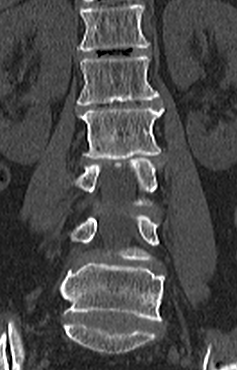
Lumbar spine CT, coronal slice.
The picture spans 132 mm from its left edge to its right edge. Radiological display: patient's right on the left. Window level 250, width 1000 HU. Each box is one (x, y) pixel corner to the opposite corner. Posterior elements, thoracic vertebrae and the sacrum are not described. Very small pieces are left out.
The slice cuts through L1, L2, L3, L4 and L5. Trabecular attenuation: 100 HU at L1, 130 HU at L2 and 150 HU at L5.
L1 body: box (80, 59) to (153, 104).
L2 body: box (86, 111) to (159, 157).
L3 body: box (137, 162) to (154, 189).
The L4 body appears in 2 pieces: box (127, 250) to (144, 257); box (140, 219) to (154, 241).
L5 body: box (68, 266) to (161, 318).